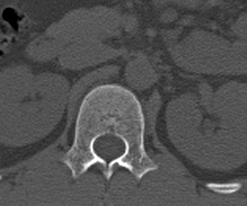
Lumbar spine CT, three planes.
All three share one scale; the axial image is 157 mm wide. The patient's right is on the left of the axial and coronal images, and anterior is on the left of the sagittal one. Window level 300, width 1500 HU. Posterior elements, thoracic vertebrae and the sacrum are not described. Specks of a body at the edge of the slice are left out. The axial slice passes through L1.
Image 1, axial: L1, about 190 HU.
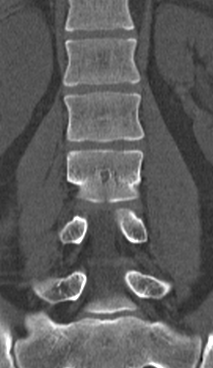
Image 2, coronal: L1, L2, L3, L4 and L5.
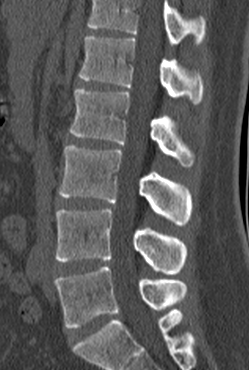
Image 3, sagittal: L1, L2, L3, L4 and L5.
The cancellous bone measures about 200 HU at L1, 190 HU at L2, 190 HU at L3, 190 HU at L4 and 180 HU at L5. The angle between the upper endplate of L1 and the lower endplate of L5 is about 25°. Inside its endplates, L3 is about 31 mm high at the front, 28 mm centrally and 30 mm at the back. Inside its endplates, L4 is about 29 mm high at the front, 28 mm centrally and 29 mm at the back.